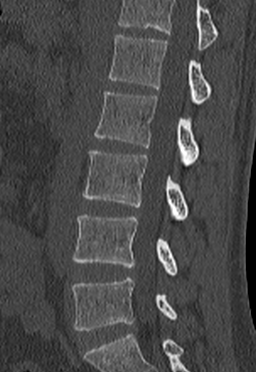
CT of the lumbar spine, sagittal slice.
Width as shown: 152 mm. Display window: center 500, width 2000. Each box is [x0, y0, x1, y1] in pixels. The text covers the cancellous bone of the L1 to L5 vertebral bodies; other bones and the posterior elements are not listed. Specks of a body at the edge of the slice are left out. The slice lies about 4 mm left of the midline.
The L1 vertebral body is at box [111, 37, 165, 86].
L2 vertebral body: box [96, 94, 155, 145].
L3 vertebral body: box [86, 153, 145, 204].
Position of the L4 vertebral body: box [76, 219, 137, 260].
The L5 vertebral body is at box [74, 282, 132, 329].
Findings: The slice shows the L1, L2, L3, L4 and L5 vertebral bodies. Trabecular attenuation: 190 HU at L1, 190 HU at L2, 200 HU at L3, 200 HU at L4 and 190 HU at L5. Lordosis from the top of L1 to the bottom of L5 measures about 20°.